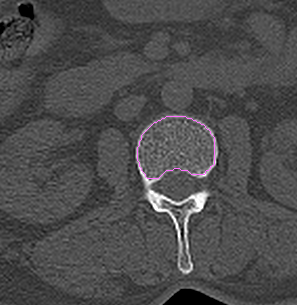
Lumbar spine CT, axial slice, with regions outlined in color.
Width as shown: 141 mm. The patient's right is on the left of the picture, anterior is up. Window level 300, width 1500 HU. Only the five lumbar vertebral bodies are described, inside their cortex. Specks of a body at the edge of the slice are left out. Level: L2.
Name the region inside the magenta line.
The cancellous bone of the L2 vertebral body.